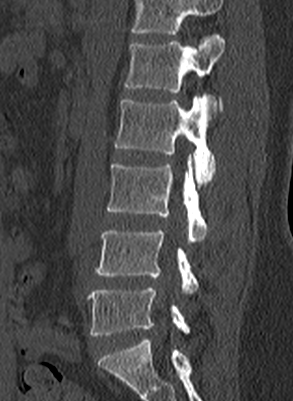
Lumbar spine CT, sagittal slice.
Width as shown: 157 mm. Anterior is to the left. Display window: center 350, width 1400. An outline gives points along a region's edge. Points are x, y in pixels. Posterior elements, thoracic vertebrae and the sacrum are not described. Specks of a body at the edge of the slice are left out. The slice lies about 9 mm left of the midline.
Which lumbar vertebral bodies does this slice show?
L1, L2, L3, L4 and L5.
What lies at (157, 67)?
The body of L1.
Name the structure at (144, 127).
The body of L2.
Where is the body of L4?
Outline 108,233 160,234 160,245 154,258 158,273 102,275 100,270 106,247 104,234.
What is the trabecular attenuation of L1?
Mean attenuation inside L1: about 170 HU.